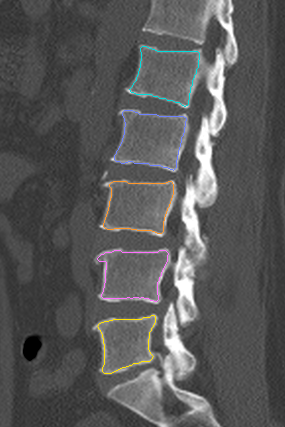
CT of the lumbar spine, sagittal slice, with regions outlined in color.
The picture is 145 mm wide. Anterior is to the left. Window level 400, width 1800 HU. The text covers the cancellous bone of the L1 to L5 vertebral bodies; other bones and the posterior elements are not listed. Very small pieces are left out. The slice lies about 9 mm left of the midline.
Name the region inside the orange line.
The L3 vertebral body.
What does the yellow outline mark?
The cancellous bone of the L5 vertebral body.
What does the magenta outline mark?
The cancellous bone of the L4 vertebral body. Trabecular attenuation at L4 is about 210 HU.
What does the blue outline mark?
The cancellous bone of the L2 vertebral body.
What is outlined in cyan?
The L1 vertebral body. Mean attenuation inside L1: about 190 HU.